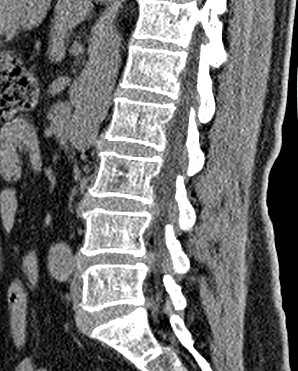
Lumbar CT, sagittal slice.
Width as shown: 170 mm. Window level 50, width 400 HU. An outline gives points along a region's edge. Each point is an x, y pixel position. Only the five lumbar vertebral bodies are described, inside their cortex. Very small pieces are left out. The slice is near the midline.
Lumbar vertebral bodies on this slice: L1, L2, L3, L4 and L5. Trabecular attenuation: 160 HU at L1, 160 HU at L2, 120 HU at L3, 160 HU at L4 and 150 HU at L5. The angle between the upper endplate of L1 and the lower endplate of L5 is about 15°.
Position of the L1 vertebral body: outline 132,49 183,54 181,66 174,76 175,94 123,84 131,63.
Position of the L2 vertebral body: outline 118,100 135,105 171,107 168,118 160,127 163,138 161,147 138,140 109,137.
L3 vertebral body: outline 105,153 123,158 158,160 156,173 146,181 151,189 149,200 117,193 93,193 101,174.
Position of the L4 vertebral body: outline 97,210 149,216 140,232 142,251 100,249 85,253 90,224 86,215.
L5 vertebral body: outline 94,267 144,267 140,302 123,300 86,309 86,274.